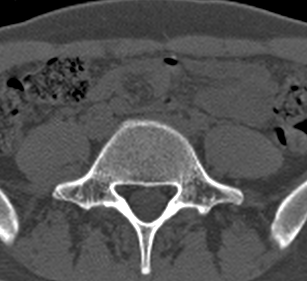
Lumbar spine CT, transverse slice.
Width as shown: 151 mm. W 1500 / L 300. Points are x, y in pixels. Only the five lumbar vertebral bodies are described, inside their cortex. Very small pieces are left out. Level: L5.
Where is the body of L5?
(142, 153).
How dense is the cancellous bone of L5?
The cancellous bone of L5 measures about 220 HU.